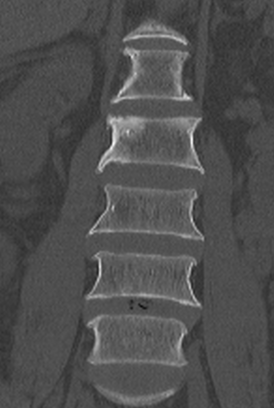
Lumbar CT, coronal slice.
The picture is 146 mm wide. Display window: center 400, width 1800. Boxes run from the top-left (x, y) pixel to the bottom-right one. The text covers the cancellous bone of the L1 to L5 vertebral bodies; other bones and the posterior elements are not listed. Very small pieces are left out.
{"body of L1": "box (121, 51) to (183, 98)", "body of L2": "box (103, 118) to (199, 169)", "body of L3": "box (95, 185) to (201, 239)", "body of L4": "box (90, 253) to (196, 306)", "body of L5": "box (91, 315) to (184, 366)"}
Lumbar vertebral bodies on this slice: L1, L2, L3, L4 and L5. The cancellous bone measures about 110 HU at L1, 110 HU at L2, 100 HU at L3, 140 HU at L4 and 140 HU at L5.